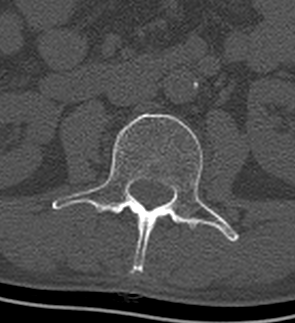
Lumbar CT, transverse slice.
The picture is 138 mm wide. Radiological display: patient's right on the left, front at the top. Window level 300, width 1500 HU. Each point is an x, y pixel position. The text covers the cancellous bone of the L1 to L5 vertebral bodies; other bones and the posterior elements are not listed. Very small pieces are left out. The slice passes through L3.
The slice cuts through the L3 vertebral body. The cancellous bone of L3 covers about 10.8 cm² here. Mean attenuation inside L3: about 100 HU.
The body of L3 is at (162, 148).